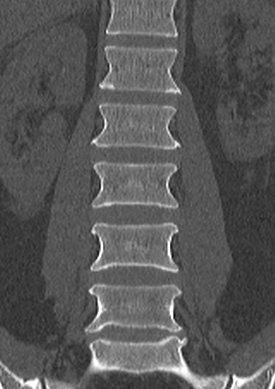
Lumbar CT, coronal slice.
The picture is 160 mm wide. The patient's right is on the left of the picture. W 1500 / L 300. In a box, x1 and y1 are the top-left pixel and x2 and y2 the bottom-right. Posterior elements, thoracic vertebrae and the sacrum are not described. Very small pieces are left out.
- Lumbar vertebral bodies on this slice: L1, L2, L3, L4 and L5.
L1 body: box x1=103 y1=48 x2=177 y2=91.
The L2 body is at box x1=96 y1=104 x2=175 y2=148.
Position of the L3 body: box x1=93 y1=163 x2=177 y2=208.
Position of the L4 body: box x1=93 y1=225 x2=176 y2=270.
L5 body: box x1=88 y1=285 x2=178 y2=331.